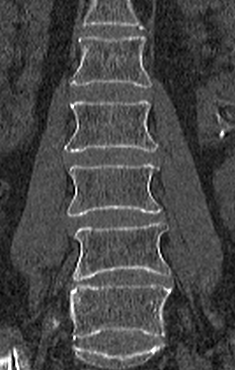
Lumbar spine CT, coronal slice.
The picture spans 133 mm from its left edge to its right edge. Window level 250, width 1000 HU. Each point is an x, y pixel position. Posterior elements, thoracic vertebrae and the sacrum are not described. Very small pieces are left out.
The slice shows the L1, L2, L3, L4 and L5 vertebral bodies.
The L1 vertebral body is at (105, 60).
Position of the L2 vertebral body: (100, 124).
Position of the L3 vertebral body: (98, 187).
Position of the L4 vertebral body: (110, 247).
The L5 vertebral body is at (111, 306).